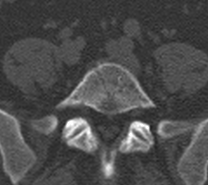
CT of the lumbar spine, 5 transverse slices.
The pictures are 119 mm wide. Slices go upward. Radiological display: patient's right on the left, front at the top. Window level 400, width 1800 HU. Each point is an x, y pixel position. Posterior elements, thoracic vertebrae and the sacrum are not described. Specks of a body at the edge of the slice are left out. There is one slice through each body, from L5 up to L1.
Image 1, axial: L5 vertebral body at (110, 88).
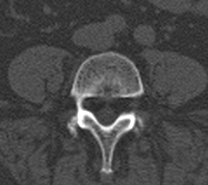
Image 2, axial: L4 vertebral body at (119, 73).
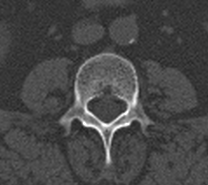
Image 3, axial: L3 vertebral body at (107, 68).
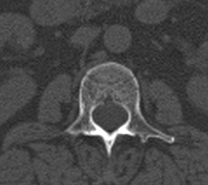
Image 4, axial: L2 vertebral body at (110, 79).
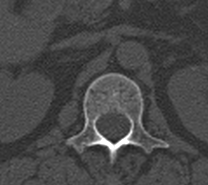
Image 5, axial: L1 vertebral body at (112, 92).
Trabecular attenuation: 150 HU at L1, 160 HU at L2, 160 HU at L3, 160 HU at L4 and 170 HU at L5.